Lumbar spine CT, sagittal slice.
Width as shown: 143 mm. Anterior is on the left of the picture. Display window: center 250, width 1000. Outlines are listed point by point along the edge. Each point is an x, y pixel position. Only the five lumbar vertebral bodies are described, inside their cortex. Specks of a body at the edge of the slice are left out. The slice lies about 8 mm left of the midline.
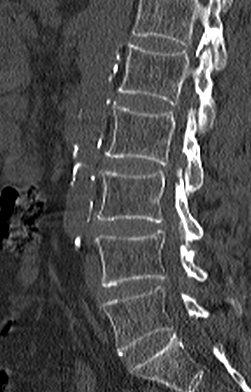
Findings: Lumbar vertebral bodies on this slice: L1, L2, L3, L4 and L5. Trabecular attenuation: 50 HU at L1, 50 HU at L2, 50 HU at L3, 50 HU at L4 and 70 HU at L5.
Position of the L1 body: outline (131, 47) (184, 53) (185, 71) (175, 103) (162, 96) (121, 90) (128, 76).
The L2 body is at outline (115, 107) (132, 114) (172, 114) (166, 161) (110, 155) (118, 126).
Position of the L3 body: outline (105, 172) (115, 177) (161, 175) (159, 221) (143, 217) (100, 219) (107, 193).
The L4 body is at outline (159, 233) (163, 235) (158, 257) (161, 277) (132, 277) (105, 285) (105, 262) (99, 243) (102, 236) (135, 240).
The L5 body is at outline (160, 288) (163, 291) (161, 304) (170, 327) (167, 330) (152, 331) (119, 349) (119, 339) (112, 318) (103, 306) (121, 299) (143, 296).